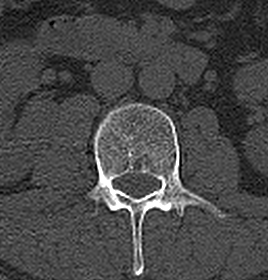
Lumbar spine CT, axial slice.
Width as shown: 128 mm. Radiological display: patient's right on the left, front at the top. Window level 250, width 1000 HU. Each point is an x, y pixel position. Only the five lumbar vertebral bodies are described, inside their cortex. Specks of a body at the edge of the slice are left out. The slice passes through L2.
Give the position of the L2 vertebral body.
(136, 134).
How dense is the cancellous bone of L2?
The cancellous bone of L2 measures about 150 HU.